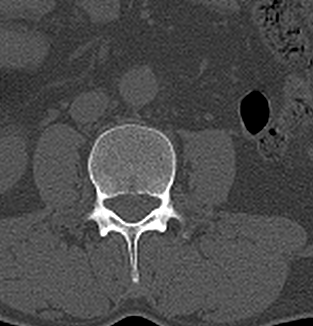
Lumbar CT, axial slice.
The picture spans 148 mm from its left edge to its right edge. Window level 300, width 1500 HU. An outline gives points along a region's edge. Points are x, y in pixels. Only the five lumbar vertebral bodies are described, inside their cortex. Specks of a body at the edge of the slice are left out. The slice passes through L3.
The L3 vertebral body is shown. Here it is about 39 mm across and 33 mm from front to back. Trabecular attenuation at L3 is about 190 HU.
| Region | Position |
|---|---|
| L3 vertebral body | outline 125,126 159,133 168,142 173,171 164,196 130,191 102,195 94,182 91,161 99,140 |